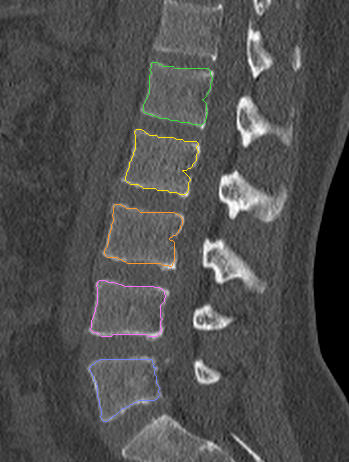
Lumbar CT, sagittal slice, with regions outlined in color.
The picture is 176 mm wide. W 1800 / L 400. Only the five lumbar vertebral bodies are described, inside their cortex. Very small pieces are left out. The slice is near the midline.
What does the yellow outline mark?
The cancellous bone of the L2 body. Mean attenuation inside L2: about 190 HU.
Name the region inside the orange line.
The cancellous bone of the L3 body. Mean attenuation inside L3: about 180 HU.
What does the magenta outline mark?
The cancellous bone of the L4 body.
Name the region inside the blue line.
The L5 body.
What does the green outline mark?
The cancellous bone of the L1 body. Mean attenuation inside L1: about 190 HU.